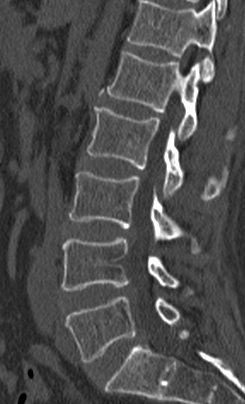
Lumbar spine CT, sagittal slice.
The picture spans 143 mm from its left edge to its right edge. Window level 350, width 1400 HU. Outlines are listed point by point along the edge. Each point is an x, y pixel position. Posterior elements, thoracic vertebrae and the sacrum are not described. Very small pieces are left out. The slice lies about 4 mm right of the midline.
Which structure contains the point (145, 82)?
The body of L1.
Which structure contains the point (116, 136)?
The body of L2.
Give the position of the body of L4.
Outline (70, 241) (83, 244) (114, 244) (124, 241) (124, 256) (118, 258) (115, 262) (123, 271) (125, 283) (118, 285) (111, 280) (100, 280) (73, 290) (65, 289) (66, 246).
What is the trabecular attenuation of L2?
Trabecular attenuation at L2 is about 100 HU.